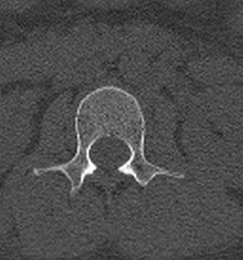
CT of the lumbar spine, axial slice.
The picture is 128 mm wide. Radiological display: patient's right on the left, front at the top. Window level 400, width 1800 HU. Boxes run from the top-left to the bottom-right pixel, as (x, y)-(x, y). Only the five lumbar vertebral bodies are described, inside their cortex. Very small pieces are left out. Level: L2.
The L2 vertebral body is shown. Cross-sectional area of the cancellous bone of L2: about 7.9 cm². Mean attenuation inside L2: about 190 HU.
L2 body: box (77, 89)-(142, 150).